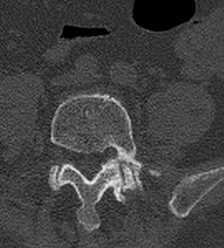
Lumbar spine CT, 5 transverse slices.
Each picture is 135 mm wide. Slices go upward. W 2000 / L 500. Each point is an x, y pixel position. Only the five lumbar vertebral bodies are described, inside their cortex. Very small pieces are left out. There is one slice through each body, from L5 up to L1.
Image 1, axial: body of L5 at (93, 121).
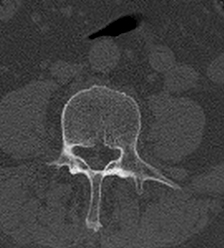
Image 2, axial: body of L4 at (99, 114).
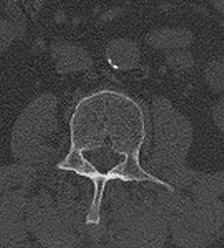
Image 3, axial: body of L3 at (107, 115).
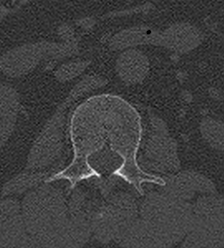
Image 4, axial: body of L2 at (103, 120).
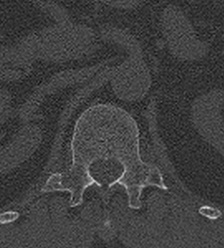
Image 5, axial: body of L1 at (103, 131).
The cancellous bone measures about 100 HU at L1, 100 HU at L2, 90 HU at L3, 110 HU at L4 and 120 HU at L5.